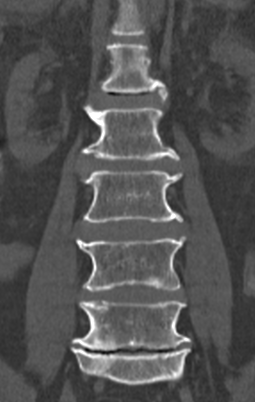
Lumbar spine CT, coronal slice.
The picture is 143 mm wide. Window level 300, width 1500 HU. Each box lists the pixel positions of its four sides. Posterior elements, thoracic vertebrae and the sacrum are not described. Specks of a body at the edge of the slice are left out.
Lumbar vertebral bodies on this slice: L1, L2, L3, L4 and L5.
Position of the L1 body: box left=106, top=46, right=152, bottom=91.
The L2 body is at box left=89, top=110, right=169, bottom=158.
Position of the L3 body: box left=89, top=172, right=171, bottom=221.
The L4 body is at box left=84, top=240, right=179, bottom=290.
The L5 body is at box left=84, top=303, right=181, bottom=346.